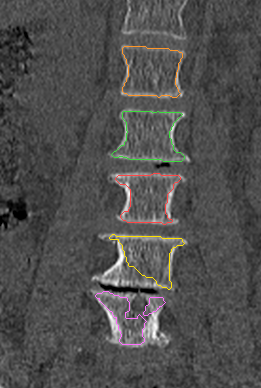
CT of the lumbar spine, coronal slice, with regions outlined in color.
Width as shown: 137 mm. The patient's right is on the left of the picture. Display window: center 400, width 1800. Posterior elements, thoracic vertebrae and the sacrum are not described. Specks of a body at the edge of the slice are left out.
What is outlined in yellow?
The L4 body. Mean attenuation inside L4: about 180 HU.
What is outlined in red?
The L3 body.
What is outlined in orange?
The L1 body.
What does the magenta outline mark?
The cancellous bone of the L5 body.
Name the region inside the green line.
The cancellous bone of the L2 body.